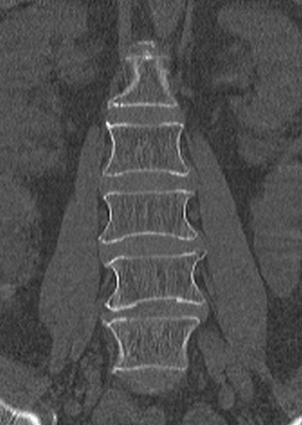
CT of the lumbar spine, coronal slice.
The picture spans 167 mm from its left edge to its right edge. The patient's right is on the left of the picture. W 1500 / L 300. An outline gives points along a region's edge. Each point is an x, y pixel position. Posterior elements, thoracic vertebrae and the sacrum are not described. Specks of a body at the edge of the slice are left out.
Findings: Lumbar vertebral bodies on this slice: L1, L2, L3, L4 and L5. The cancellous bone measures about 50 HU at L1, 40 HU at L2, 50 HU at L3, 50 HU at L4 and 80 HU at L5.
Position of the L1 vertebral body: outline 140,55 147,59 156,59 156,68 163,77 163,86 174,104 116,103 116,99 131,91 138,81 136,59.
Position of the L2 vertebral body: outline 171,124 180,125 178,155 186,168 185,174 171,171 107,174 115,152 111,133 113,126 159,128.
The L3 vertebral body is at outline 110,193 189,193 184,219 195,235 185,239 144,233 103,242 111,222 106,199.
Position of the L4 vertebral body: outline 192,254 198,256 191,280 200,303 167,297 140,299 127,307 110,306 119,288 119,274 112,264 116,259.
L5 vertebral body: outline 140,317 193,317 197,321 183,344 182,368 154,364 125,370 118,367 123,349 110,323.